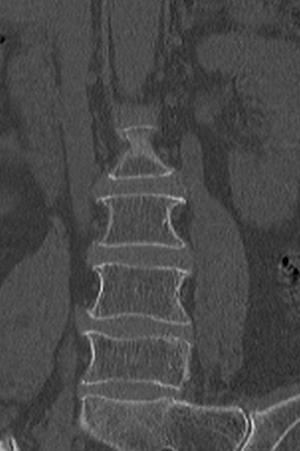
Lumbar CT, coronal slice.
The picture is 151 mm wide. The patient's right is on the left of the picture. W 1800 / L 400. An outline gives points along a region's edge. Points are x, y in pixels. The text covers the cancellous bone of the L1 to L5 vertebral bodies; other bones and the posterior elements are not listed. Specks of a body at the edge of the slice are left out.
- The slice shows the L2, L3, L4 and L5 vertebral bodies.
- Trabecular attenuation: 30 HU at L3, 40 HU at L4 and 50 HU at L5.
The L2 vertebral body appears in 2 pieces: outline (132, 149) (137, 151) (146, 149) (149, 155) (155, 161) (166, 167) (169, 173) (158, 176) (132, 176) (116, 179) (114, 175) (117, 168); outline (139, 126) (144, 126) (148, 129) (143, 136) (143, 138) (134, 142) (133, 139) (126, 132) (129, 128).
Position of the L3 vertebral body: outline (108, 196) (171, 196) (179, 199) (180, 204) (174, 204) (167, 211) (167, 222) (182, 246) (104, 245) (102, 243) (111, 226) (111, 207) (103, 202).
Position of the L4 vertebral body: outline (105, 265) (181, 269) (185, 274) (175, 297) (187, 323) (177, 325) (143, 315) (94, 317) (103, 290) (98, 268).
The L5 vertebral body is at outline (88, 333) (101, 333) (107, 339) (185, 339) (185, 377) (175, 387) (159, 381) (86, 383) (95, 357).